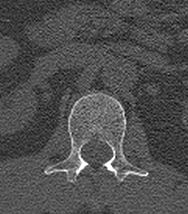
Lumbar CT, three planes.
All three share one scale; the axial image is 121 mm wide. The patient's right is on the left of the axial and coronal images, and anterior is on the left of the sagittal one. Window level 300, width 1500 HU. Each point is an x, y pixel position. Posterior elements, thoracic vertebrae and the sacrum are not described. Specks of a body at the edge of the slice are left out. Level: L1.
Image 1, axial: L1 body at (98, 116).
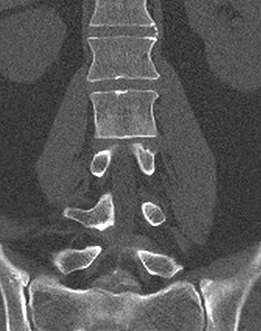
Image 2, coronal: L1 body at (114, 56); L2 body at (125, 114); L3 body at (145, 157).
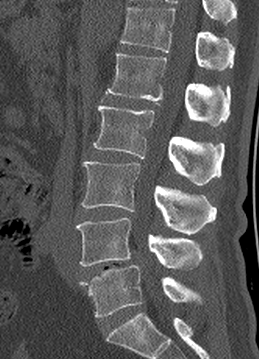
Image 3, sagittal: L1 body at (137, 77); L2 body at (122, 130); L3 body at (109, 184); L4 body at (102, 241); L5 body at (116, 288).
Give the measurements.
The cancellous bone measures about 160 HU at L1, 170 HU at L2, 170 HU at L3, 180 HU at L4 and 210 HU at L5. The angle between the upper endplate of L1 and the lower endplate of L5 is about 25°. Inside its endplates, L5 is about 24 mm high at the front, 23 mm centrally and 24 mm at the back. Inside its endplates, L2 is about 27 mm high at the front, 25 mm centrally and 29 mm at the back.